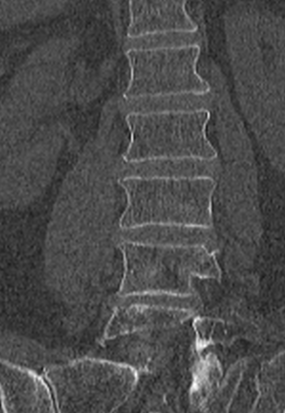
Lumbar spine CT, coronal slice.
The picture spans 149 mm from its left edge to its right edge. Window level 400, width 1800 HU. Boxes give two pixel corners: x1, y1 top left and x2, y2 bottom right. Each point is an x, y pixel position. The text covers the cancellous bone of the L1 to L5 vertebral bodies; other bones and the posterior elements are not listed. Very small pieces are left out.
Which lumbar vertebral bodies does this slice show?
L1, L2, L3, L4 and L5.
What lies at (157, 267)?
The L4 body.
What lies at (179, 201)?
The L3 body.
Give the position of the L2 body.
Box x1=125 y1=112 x2=213 y2=160.
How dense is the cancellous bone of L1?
The cancellous bone of L1 measures about 60 HU.